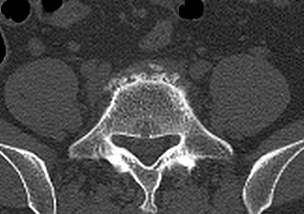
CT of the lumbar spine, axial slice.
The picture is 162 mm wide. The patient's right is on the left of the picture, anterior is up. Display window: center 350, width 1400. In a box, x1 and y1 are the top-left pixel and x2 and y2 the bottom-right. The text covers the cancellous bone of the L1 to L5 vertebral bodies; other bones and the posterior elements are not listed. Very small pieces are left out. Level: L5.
The L5 vertebral body is shown. Cross-sectional area of the cancellous bone of L5: about 11.4 cm².
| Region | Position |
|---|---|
| L5 body | box x1=99 y1=78 x2=199 y2=136 |